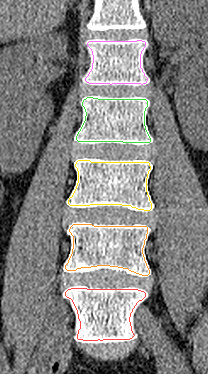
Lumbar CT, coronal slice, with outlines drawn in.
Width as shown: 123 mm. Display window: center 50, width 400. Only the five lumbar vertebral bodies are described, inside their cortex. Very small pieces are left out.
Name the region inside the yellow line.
The L3 vertebral body. The cancellous bone of L3 measures about 150 HU.
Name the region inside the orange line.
The cancellous bone of the L4 vertebral body.
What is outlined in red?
The L5 vertebral body.
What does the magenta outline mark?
The cancellous bone of the L1 vertebral body. Trabecular attenuation at L1 is about 150 HU.
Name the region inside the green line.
The L2 vertebral body.